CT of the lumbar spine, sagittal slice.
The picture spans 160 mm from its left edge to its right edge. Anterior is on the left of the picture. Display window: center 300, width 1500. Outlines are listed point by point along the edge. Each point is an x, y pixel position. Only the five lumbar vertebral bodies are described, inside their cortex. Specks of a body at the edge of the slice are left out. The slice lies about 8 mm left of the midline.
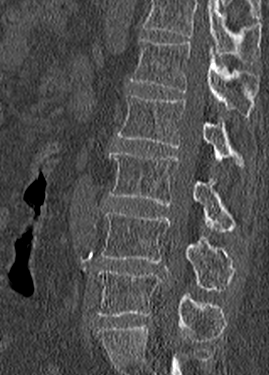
Lumbar vertebral bodies on this slice: L1, L2, L3, L4 and L5. The cancellous bone measures about 60 HU at L1, 60 HU at L2, 50 HU at L3, 40 HU at L4 and 60 HU at L5.
Body of L1: outline (141, 42) (167, 47) (186, 44) (189, 46) (183, 91) (176, 87) (153, 82) (133, 82) (143, 55).
Body of L2: outline (128, 96) (143, 101) (184, 102) (174, 124) (179, 138) (177, 147) (164, 141) (120, 136) (131, 113).
Position of the body of L3: outline (113, 155) (175, 160) (175, 170) (167, 178) (168, 204) (148, 195) (113, 195) (119, 176) (119, 164).
Body of L4: outline (113, 212) (129, 217) (165, 217) (167, 227) (157, 242) (158, 261) (104, 257) (111, 229) (108, 215).
The body of L5 is at outline (105, 271) (118, 276) (122, 274) (133, 277) (154, 274) (157, 277) (157, 282) (148, 298) (148, 313) (146, 315) (138, 312) (101, 315) (104, 292) (106, 290) (102, 274).